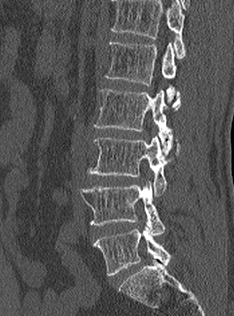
Lumbar CT, 5 sagittal slices.
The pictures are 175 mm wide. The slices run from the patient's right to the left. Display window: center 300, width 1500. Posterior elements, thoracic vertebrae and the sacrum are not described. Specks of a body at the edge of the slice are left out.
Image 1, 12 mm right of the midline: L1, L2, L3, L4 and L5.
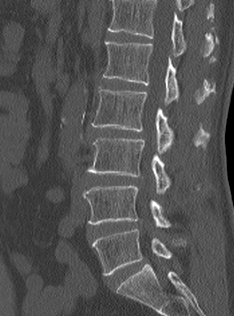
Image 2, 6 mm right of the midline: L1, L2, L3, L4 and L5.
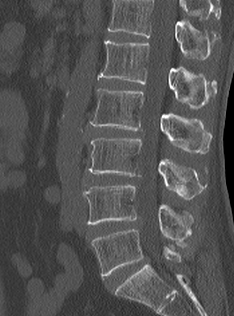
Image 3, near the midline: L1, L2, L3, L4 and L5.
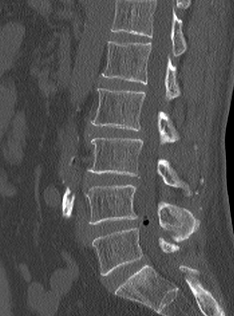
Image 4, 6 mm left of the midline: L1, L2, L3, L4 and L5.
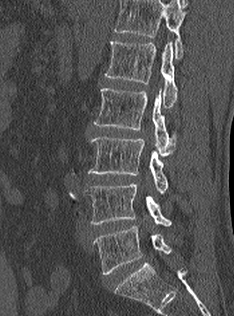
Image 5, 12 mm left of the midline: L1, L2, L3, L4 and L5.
Summary: The cancellous bone measures about 90 HU at L1, 80 HU at L2, 100 HU at L3, 100 HU at L4 and 110 HU at L5. Lordosis from the top of L1 to the bottom of L5 measures about 25°. Heights of L5 within the cortex: about 27 mm anterior, 22 mm central, 22 mm posterior. Heights of L4 within the cortex: about 26 mm anterior, 23 mm central, 25 mm posterior.